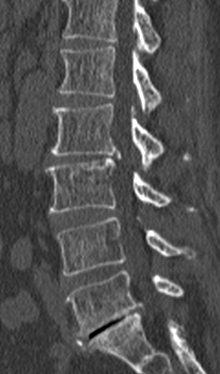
CT of the lumbar spine, sagittal slice.
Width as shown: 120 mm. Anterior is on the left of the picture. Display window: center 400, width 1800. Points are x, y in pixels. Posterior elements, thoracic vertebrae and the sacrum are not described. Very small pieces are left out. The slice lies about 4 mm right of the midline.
The slice cuts through L1, L2, L3, L4 and L5. The angle between the upper endplate of L1 and the lower endplate of L5 is about 40°. Heights of L1 within the cortex: about 23 mm anterior, 24 mm central, 25 mm posterior.
{"body of L1": "(89, 71)", "body of L2": "(83, 132)", "body of L3": "(77, 185)", "body of L4": "(83, 247)", "body of L5": "(93, 303)"}